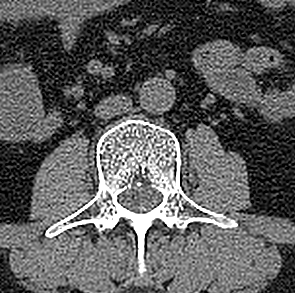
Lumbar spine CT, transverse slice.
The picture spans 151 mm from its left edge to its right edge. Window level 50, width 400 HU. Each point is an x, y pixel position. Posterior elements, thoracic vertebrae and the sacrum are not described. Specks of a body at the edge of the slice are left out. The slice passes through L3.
The L3 vertebral body is shown. Here it is about 40 mm across and 36 mm from front to back. Mean attenuation inside L3: about 110 HU.
L3 vertebral body: (134, 148).